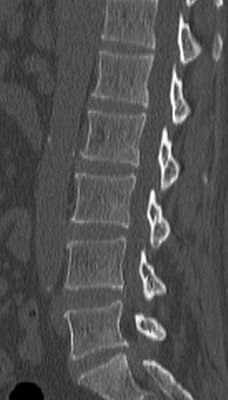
CT of the lumbar spine, sagittal slice.
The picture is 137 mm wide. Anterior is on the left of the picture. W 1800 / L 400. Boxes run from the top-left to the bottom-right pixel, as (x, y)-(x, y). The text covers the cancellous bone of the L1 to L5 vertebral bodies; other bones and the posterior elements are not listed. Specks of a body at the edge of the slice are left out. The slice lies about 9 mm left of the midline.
L1 body: box (95, 51)-(151, 106).
Position of the L2 body: box (83, 111)-(144, 166).
Position of the L3 body: box (74, 173)-(134, 226).
The L4 body is at box (66, 241)-(125, 291).
Position of the L5 body: box (66, 302)-(125, 358).
Findings: The slice shows the L1, L2, L3, L4 and L5 vertebral bodies. Trabecular attenuation: 130 HU at L1, 110 HU at L2, 130 HU at L3, 110 HU at L4 and 140 HU at L5.